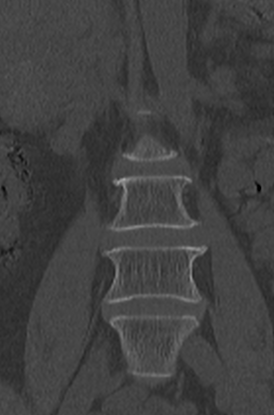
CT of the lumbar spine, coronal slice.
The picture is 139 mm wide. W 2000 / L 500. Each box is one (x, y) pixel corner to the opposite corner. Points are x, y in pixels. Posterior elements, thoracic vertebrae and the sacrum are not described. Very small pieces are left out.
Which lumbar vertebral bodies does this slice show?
L2, L3, L4 and L5.
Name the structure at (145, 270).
The L4 body.
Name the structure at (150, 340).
The L5 body.
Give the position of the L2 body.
Box (134, 148) to (170, 160).
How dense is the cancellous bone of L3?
Trabecular attenuation at L3 is about 30 HU.